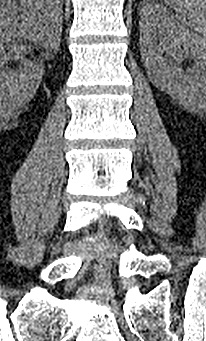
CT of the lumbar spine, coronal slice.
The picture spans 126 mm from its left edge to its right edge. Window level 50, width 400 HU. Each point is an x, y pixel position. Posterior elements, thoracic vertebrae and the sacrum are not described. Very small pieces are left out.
Lumbar vertebral bodies on this slice: L1, L2, L3 and L4.
Position of the L1 vertebral body: (93, 63).
The L2 vertebral body is at (95, 116).
The L3 vertebral body is at (84, 163).
The L4 vertebral body appears in 2 pieces: (79, 215); (126, 215).